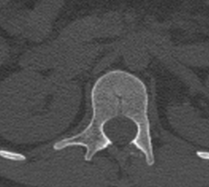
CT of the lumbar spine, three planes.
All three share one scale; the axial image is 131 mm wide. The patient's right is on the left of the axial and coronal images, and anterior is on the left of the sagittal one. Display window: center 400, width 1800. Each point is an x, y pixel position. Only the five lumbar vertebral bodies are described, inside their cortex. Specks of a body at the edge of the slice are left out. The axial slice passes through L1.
Image 1, axial: L1 body at (117, 93).
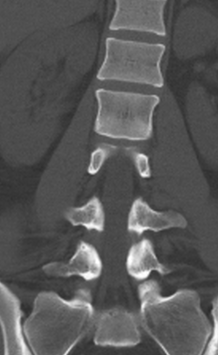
Image 2, coronal: L1 body at (128, 61); L2 body at (120, 113); L3 body at (97, 157).
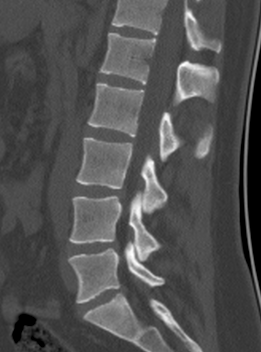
Image 3, sagittal: L1 body at (127, 57); L2 body at (116, 109); L3 body at (105, 162); L4 body at (94, 218); L5 body at (96, 272).
Trabecular attenuation: 270 HU at L1, 280 HU at L2, 270 HU at L3, 260 HU at L4 and 270 HU at L5. Lordosis from the top of L1 to the bottom of L5 measures about 30°. Inside its endplates, L3 is about 30 mm high at the front, 25 mm centrally and 27 mm at the back. Inside its endplates, L1 is about 23 mm high at the front, 23 mm centrally and 26 mm at the back.